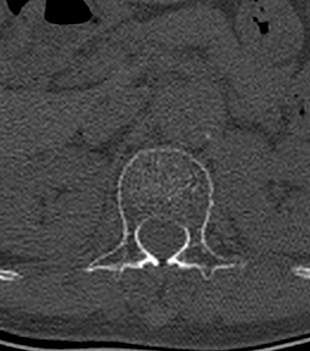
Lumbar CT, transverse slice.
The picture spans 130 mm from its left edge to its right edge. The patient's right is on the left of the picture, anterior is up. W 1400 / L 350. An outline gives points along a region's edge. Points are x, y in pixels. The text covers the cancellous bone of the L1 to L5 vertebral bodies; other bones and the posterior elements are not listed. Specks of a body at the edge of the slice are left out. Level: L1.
Findings: The slice cuts through the L1 vertebral body. Cross-sectional area of the cancellous bone of L1: about 9.9 cm². Trabecular attenuation at L1 is about 80 HU.
Position of the L1 body: outline 160,149 183,152 207,175 207,219 196,235 166,216 148,218 128,230 121,206 123,174 140,154.